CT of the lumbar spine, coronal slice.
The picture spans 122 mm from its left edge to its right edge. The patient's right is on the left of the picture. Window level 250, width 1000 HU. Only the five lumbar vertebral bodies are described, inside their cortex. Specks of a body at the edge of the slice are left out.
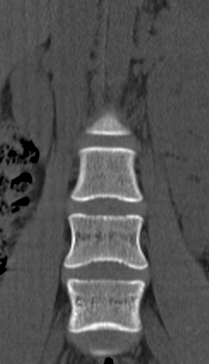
The slice shows the L2, L3, L4 and L5 vertebral bodies. Trabecular attenuation: 190 HU at L3, 180 HU at L4 and 220 HU at L5.